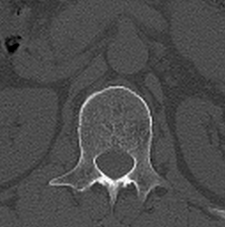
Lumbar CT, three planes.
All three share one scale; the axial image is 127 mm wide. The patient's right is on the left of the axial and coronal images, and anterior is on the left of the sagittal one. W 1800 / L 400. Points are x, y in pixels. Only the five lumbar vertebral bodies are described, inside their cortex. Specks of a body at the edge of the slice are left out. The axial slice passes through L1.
Image 1, axial: L1 vertebral body at (117, 116).
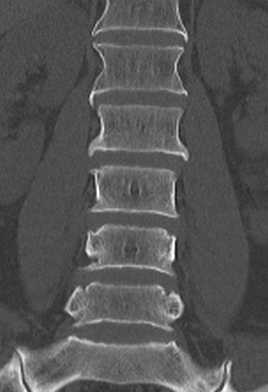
Image 2, coronal: L1 vertebral body at (144, 67); L2 vertebral body at (127, 127); L3 vertebral body at (156, 185); L4 vertebral body at (151, 245); L5 vertebral body at (121, 304).
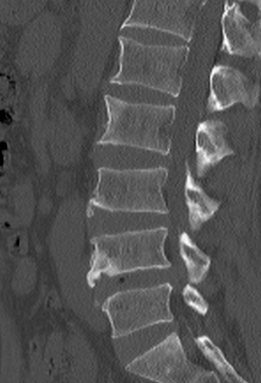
Image 3, sagittal: L1 vertebral body at (151, 65); L2 vertebral body at (136, 125); L3 vertebral body at (119, 190); L4 vertebral body at (142, 249); L5 vertebral body at (129, 310).
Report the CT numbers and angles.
Summary: The cancellous bone measures about 120 HU at L1, 140 HU at L2, 130 HU at L3, 140 HU at L4 and 160 HU at L5. The angle between the upper endplate of L1 and the lower endplate of L5 is about 25°. Heights of L2 within the cortex: about 25 mm anterior, 23 mm central, 27 mm posterior. Inside its endplates, L1 is about 26 mm high at the front, 22 mm centrally and 28 mm at the back.